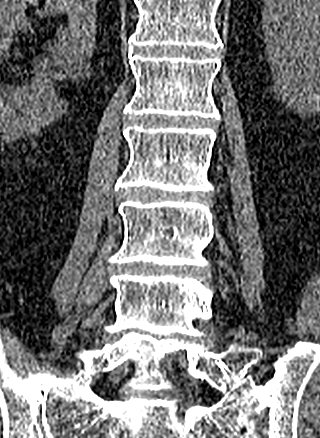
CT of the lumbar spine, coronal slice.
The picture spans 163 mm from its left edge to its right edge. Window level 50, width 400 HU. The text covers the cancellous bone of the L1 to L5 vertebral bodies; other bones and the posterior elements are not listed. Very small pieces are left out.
Lumbar vertebral bodies on this slice: L1, L2, L3, L4 and L5. Trabecular attenuation: 130 HU at L1, 120 HU at L2, 110 HU at L3 and 110 HU at L4.